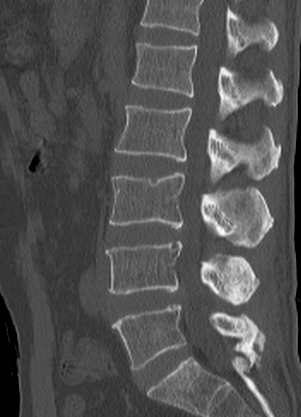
Lumbar CT, sagittal slice.
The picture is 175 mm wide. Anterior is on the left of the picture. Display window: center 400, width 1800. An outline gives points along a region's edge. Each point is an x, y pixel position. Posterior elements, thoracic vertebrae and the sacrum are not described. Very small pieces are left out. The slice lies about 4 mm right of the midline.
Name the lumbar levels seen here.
L1, L2, L3, L4 and L5.
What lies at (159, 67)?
The L1 vertebral body.
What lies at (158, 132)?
The L2 vertebral body.
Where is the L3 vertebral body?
Outline 173,176 182,177 181,189 170,199 178,209 180,224 161,218 128,224 111,222 117,195 114,178 159,183.
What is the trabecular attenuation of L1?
Trabecular attenuation at L1 is about 150 HU.